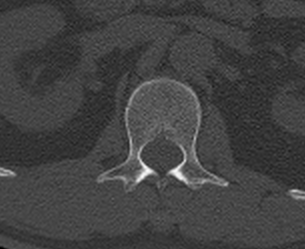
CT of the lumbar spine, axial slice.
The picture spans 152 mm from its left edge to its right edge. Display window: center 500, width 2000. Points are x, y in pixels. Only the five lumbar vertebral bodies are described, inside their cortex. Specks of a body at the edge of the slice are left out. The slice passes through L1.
The slice cuts through the L1 vertebral body. The cancellous bone of L1 covers about 9.3 cm² here. Trabecular attenuation at L1 is about 180 HU.
Position of the body of L1: (164, 107).